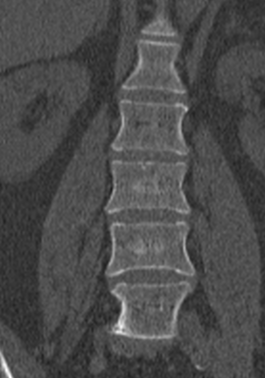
Lumbar CT, coronal slice.
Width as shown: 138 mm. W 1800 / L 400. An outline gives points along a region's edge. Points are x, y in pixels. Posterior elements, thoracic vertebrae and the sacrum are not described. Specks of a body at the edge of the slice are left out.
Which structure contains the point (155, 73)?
The body of L1.
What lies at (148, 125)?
The body of L2.
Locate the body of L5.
Outline (122, 285) (187, 287) (176, 306) (168, 335) (134, 337) (121, 331) (126, 306) (114, 291).
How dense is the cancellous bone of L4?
Trabecular attenuation at L4 is about 200 HU.